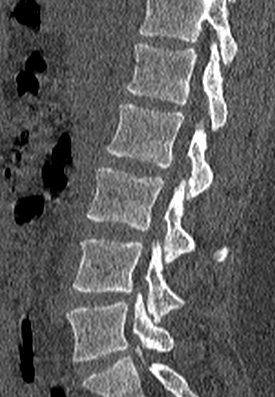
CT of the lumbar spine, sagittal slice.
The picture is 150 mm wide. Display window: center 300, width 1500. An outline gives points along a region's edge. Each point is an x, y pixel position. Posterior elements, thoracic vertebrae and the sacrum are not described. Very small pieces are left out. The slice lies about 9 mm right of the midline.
The slice shows the L1, L2, L3, L4 and L5 vertebral bodies. Trabecular attenuation: 250 HU at L1, 260 HU at L2, 240 HU at L3, 230 HU at L4 and 260 HU at L5.
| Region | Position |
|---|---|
| body of L1 | outline 137,45 155,51 193,52 184,104 171,98 137,95 130,89 138,66 |
| body of L2 | outline 124,105 179,114 181,121 173,133 166,166 109,151 122,124 |
| body of L3 | outline 102,169 125,173 137,179 162,181 148,208 150,211 147,228 139,228 135,226 137,223 128,221 97,221 89,217 98,194 98,174 |
| body of L4 | outline 91,241 137,243 140,246 130,273 130,288 127,292 119,287 107,287 104,290 80,290 75,287 85,264 84,243 |
| body of L5 | outline 122,303 126,307 126,319 122,323 122,338 126,348 96,353 87,360 77,362 76,334 69,314 89,308 112,308 |